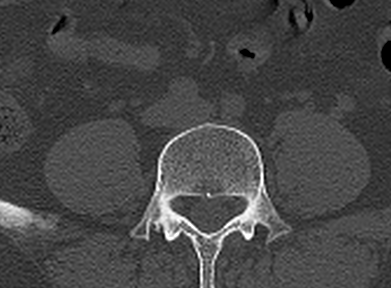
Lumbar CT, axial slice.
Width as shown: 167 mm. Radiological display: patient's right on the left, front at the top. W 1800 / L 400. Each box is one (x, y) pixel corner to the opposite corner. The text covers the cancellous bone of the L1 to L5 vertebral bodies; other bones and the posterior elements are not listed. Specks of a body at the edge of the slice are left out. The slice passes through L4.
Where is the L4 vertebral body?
Box (160, 128) to (261, 196).
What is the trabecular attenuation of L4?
Trabecular attenuation at L4 is about 160 HU.